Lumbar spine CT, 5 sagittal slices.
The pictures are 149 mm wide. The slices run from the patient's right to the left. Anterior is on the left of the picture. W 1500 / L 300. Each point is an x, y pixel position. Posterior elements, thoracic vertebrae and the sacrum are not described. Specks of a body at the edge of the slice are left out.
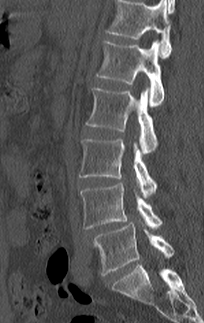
Image 1, 12 mm right of the midline: L1 body at (122, 62); L2 body at (111, 106); L3 body at (102, 158); L4 body at (104, 204); L5 body at (118, 247).
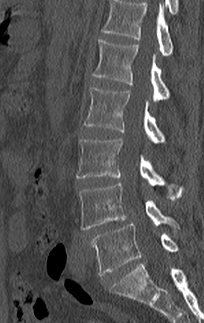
Image 2, 6 mm right of the midline: L1 body at (115, 63); L2 body at (107, 106); L3 body at (98, 157); L4 body at (97, 204); L5 body at (114, 248).
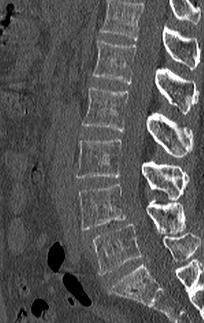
Image 3, near the midline: L1 body at (113, 58); L2 body at (103, 106); L3 body at (94, 161); L4 body at (97, 205); L5 body at (114, 247).
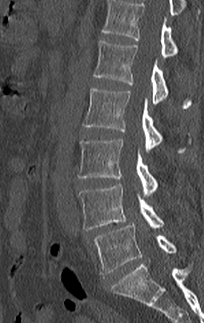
Image 4, 6 mm left of the midline: L1 body at (114, 60); L2 body at (106, 108); L3 body at (99, 158); L4 body at (100, 205); L5 body at (115, 247).
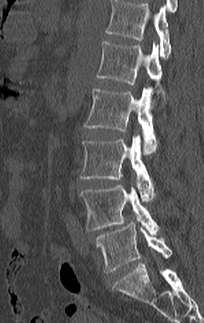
Image 5, 12 mm left of the midline: L1 body at (119, 62); L2 body at (110, 110); L3 body at (103, 158); L4 body at (104, 205); L5 body at (119, 246).
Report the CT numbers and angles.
- Trabecular attenuation: 130 HU at L1, 120 HU at L2, 120 HU at L3, 120 HU at L4 and 140 HU at L5.
- Lordosis from the top of L1 to the bottom of L5 measures about 35°.
- Heights of L5 within the cortex: about 26 mm anterior, 23 mm central, 25 mm posterior.
- Inside its endplates, L2 is about 27 mm high at the front, 24 mm centrally and 27 mm at the back.